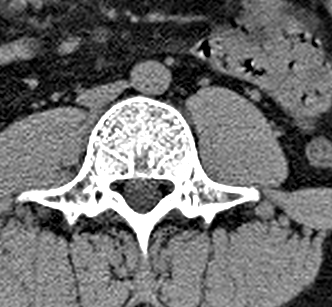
Lumbar CT, axial slice.
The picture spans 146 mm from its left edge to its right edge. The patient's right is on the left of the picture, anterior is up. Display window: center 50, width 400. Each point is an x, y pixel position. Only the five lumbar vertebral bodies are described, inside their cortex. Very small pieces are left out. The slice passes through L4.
Findings: The slice cuts through the L4 vertebral body. The cancellous bone of L4 covers about 12.6 cm² here.
Body of L4: (137, 130).